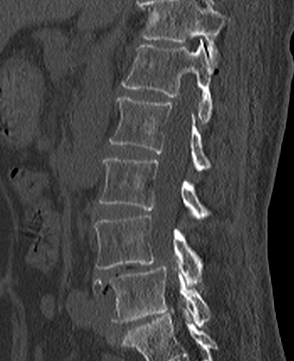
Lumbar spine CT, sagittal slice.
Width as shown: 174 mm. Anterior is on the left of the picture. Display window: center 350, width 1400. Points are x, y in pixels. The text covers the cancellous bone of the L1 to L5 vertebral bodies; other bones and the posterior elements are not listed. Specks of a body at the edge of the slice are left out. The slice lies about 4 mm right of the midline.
Lumbar vertebral bodies on this slice: L1, L2, L3, L4 and L5. Lordosis from the top of L1 to the bottom of L5 measures about 25°. Heights of L5 within the cortex: about 24 mm anterior, 22 mm central, 23 mm posterior.
{"L1 vertebral body": "(156, 68)", "L2 vertebral body": "(140, 126)", "L3 vertebral body": "(125, 181)", "L4 vertebral body": "(119, 239)", "L5 vertebral body": "(136, 294)"}